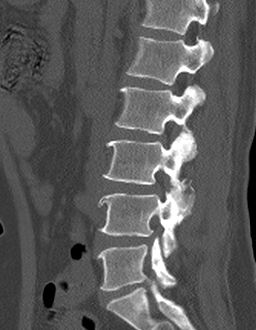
CT of the lumbar spine, 7 sagittal slices.
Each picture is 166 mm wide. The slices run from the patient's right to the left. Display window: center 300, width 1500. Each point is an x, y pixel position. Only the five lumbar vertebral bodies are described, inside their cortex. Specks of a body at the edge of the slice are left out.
Image 1, 12 mm right of the midline: L1 vertebral body at (161, 59); L2 vertebral body at (146, 110); L3 vertebral body at (133, 161); L4 vertebral body at (127, 214); L5 vertebral body at (123, 265).
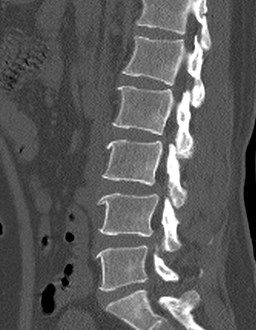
Image 2, 8 mm right of the midline: L1 vertebral body at (158, 59); L2 vertebral body at (144, 109); L3 vertebral body at (135, 161); L4 vertebral body at (126, 214); L5 vertebral body at (121, 266).
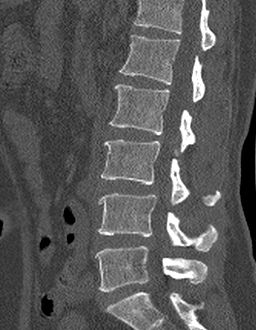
Image 3, 4 mm right of the midline: L1 vertebral body at (152, 58); L2 vertebral body at (138, 108); L3 vertebral body at (129, 160); L4 vertebral body at (123, 214); L5 vertebral body at (119, 267).
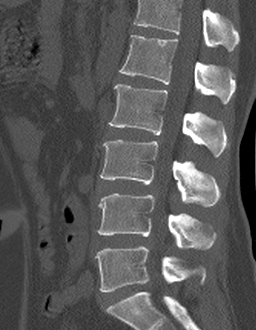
Image 4, near the midline: L1 vertebral body at (151, 58); L2 vertebral body at (138, 108); L3 vertebral body at (130, 160); L4 vertebral body at (121, 214); L5 vertebral body at (119, 267).
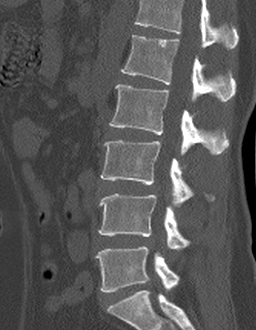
Image 5, 4 mm left of the midline: L1 vertebral body at (153, 58); L2 vertebral body at (137, 108); L3 vertebral body at (126, 160); L4 vertebral body at (123, 214); L5 vertebral body at (121, 267).
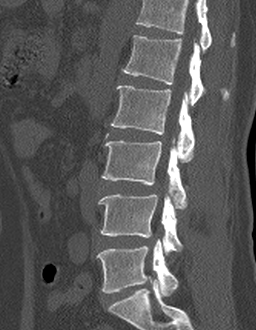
Image 6, 8 mm left of the midline: L1 vertebral body at (155, 59); L2 vertebral body at (144, 109); L3 vertebral body at (135, 161); L4 vertebral body at (132, 215); L5 vertebral body at (123, 267).
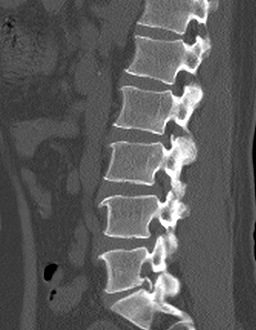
Image 7, 12 mm left of the midline: L1 vertebral body at (160, 59); L2 vertebral body at (146, 110); L3 vertebral body at (136, 162); L4 vertebral body at (127, 215); L5 vertebral body at (124, 266).
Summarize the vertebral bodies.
The cancellous bone measures about 200 HU at L1, 210 HU at L2, 210 HU at L3, 210 HU at L4 and 230 HU at L5. Lordosis from the top of L1 to the bottom of L5 measures about 20°. Heights of L4 within the cortex: about 24 mm anterior, 22 mm central, 24 mm posterior. Inside its endplates, L2 is about 26 mm high at the front, 24 mm centrally and 27 mm at the back.